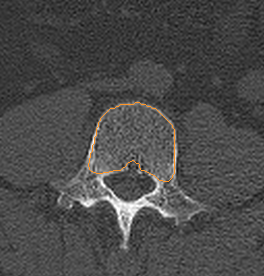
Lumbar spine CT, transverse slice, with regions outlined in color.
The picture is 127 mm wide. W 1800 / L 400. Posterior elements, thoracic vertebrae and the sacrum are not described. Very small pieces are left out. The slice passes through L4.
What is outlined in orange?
The L4 vertebral body.